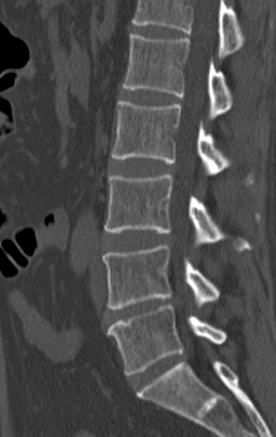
CT of the lumbar spine, sagittal slice.
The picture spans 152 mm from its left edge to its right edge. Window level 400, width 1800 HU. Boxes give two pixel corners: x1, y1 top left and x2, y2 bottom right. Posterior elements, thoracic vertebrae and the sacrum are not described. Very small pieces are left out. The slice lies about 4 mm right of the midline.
Body of L1: box x1=125 y1=38 x2=186 y2=94.
Body of L2: box x1=114 y1=103 x2=178 y2=160.
Position of the body of L3: box x1=107 y1=177 x2=169 y2=230.
Body of L4: box x1=105 y1=248 x2=167 y2=308.
The body of L5 is at box x1=112 y1=307 x2=179 y2=373.
- The slice shows the L1, L2, L3, L4 and L5 vertebral bodies.
- Trabecular attenuation: 150 HU at L1, 150 HU at L2, 120 HU at L3, 130 HU at L4 and 150 HU at L5.
- Lordosis from the top of L1 to the bottom of L5 measures about 30°.
- Heights of L1 within the cortex: about 28 mm anterior, 26 mm central, 29 mm posterior.